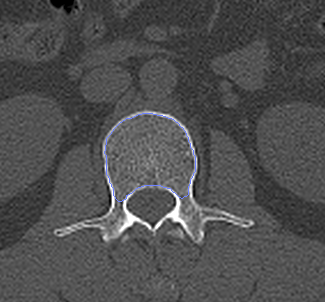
Lumbar spine CT, axial slice, with outlines drawn in.
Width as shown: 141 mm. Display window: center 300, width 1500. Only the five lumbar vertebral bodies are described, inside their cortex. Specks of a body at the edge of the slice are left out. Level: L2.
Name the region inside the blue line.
The body of L2. The cancellous bone of L2 measures about 150 HU.